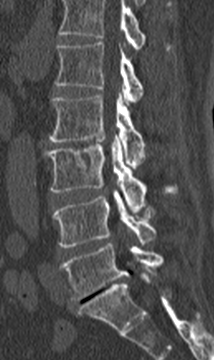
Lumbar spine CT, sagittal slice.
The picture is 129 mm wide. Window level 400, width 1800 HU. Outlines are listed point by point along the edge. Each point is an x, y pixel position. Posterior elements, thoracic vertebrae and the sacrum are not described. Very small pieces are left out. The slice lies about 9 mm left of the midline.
The slice shows the L1, L2, L3, L4 and L5 vertebral bodies. Trabecular attenuation: 90 HU at L1, 110 HU at L2, 150 HU at L3, 120 HU at L4 and 130 HU at L5.
{"body of L1": "outline 94,44 102,46 99,64 102,86 93,88 58,84 62,73 62,55 58,50 59,46", "body of L2": "outline 96,97 101,100 102,139 54,140 59,124 54,100 85,101", "body of L3": "outline 91,147 97,147 102,155 99,187 80,187 56,192 54,190 57,179 56,160 51,154 58,150 72,150 80,160 84,161 91,157 89,153", "body of L4": "outline 99,197 106,204 104,220 106,236 87,238 64,246 62,219 57,217 57,213 65,208 86,205", "body of L5": "outline 109,246 112,251 112,264 117,274 111,280 101,281 88,294 74,299 76,293 68,264 78,256 93,255"}